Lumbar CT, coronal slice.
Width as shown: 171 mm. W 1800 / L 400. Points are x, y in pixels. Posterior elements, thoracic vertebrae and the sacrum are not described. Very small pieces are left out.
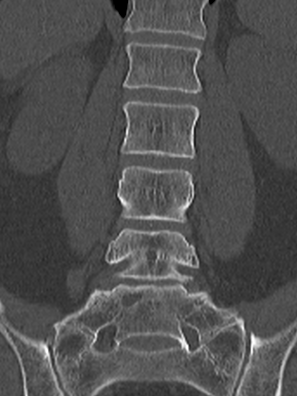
The L1 body is at (153, 65).
L2 body: (177, 121).
Position of the L3 body: (173, 191).
The L4 body is at (171, 246).
The L5 body is at (144, 311).
- Lumbar vertebral bodies on this slice: L1, L2, L3, L4 and L5.